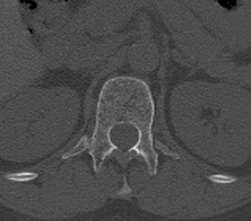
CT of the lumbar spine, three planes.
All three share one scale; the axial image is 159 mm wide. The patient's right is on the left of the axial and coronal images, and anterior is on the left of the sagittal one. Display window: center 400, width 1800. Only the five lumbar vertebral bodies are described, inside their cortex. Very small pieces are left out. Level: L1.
Image 1, axial: L1, about 100 HU.
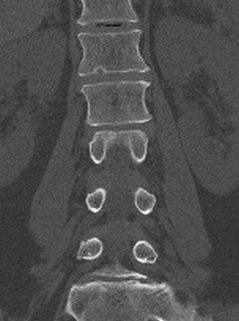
Image 2, coronal: L1, L2, L3 and L5.
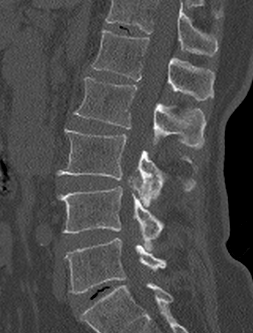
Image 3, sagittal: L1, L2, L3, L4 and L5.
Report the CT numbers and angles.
The cancellous bone measures about 110 HU at L1, 100 HU at L2, 90 HU at L3, 100 HU at L4 and 100 HU at L5. The angle between the upper endplate of L1 and the lower endplate of L5 is about 25°. Inside its endplates, L5 is about 25 mm high at the front, 22 mm centrally and 24 mm at the back. Heights of L4 within the cortex: about 25 mm anterior, 22 mm central, 24 mm posterior.